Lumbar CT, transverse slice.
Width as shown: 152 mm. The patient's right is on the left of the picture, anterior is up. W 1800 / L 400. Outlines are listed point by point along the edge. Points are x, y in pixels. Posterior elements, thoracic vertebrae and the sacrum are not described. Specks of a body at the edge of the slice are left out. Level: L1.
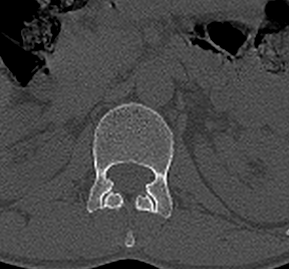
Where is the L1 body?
Outline (132, 104) (156, 114) (171, 133) (171, 155) (164, 174) (132, 159) (115, 161) (103, 174) (96, 168) (100, 122) (112, 110).
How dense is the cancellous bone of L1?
The cancellous bone of L1 measures about 140 HU.